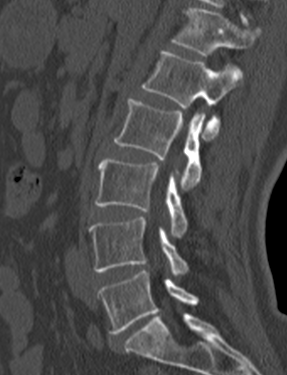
Lumbar spine CT, sagittal slice.
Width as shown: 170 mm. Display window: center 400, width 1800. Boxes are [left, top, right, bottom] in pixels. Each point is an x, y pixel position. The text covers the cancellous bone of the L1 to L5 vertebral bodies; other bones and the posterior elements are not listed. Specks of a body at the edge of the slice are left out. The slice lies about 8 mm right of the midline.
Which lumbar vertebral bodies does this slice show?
L1, L2, L3, L4 and L5.
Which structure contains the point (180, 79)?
The body of L1.
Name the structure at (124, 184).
The body of L3.
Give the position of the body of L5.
Box [101, 273, 155, 332].
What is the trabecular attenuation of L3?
Mean attenuation inside L3: about 110 HU.